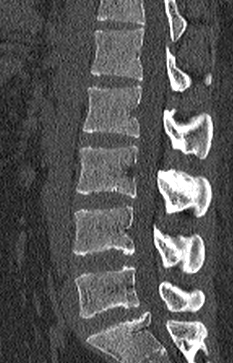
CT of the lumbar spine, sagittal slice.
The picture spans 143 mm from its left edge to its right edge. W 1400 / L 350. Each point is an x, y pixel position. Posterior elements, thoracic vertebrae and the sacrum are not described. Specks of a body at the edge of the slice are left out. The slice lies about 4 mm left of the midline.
Position of the body of L1: (118, 51).
Body of L2: (108, 106).
Body of L3: (104, 169).
Position of the body of L4: (97, 230).
Position of the body of L5: (98, 291).
The slice cuts through L1, L2, L3, L4 and L5. The angle from the top of L1 to the bottom of L5 measures less than 10°. Inside its endplates, L3 is about 26 mm high at the front, 25 mm centrally and 29 mm at the back.